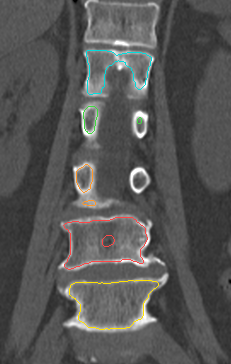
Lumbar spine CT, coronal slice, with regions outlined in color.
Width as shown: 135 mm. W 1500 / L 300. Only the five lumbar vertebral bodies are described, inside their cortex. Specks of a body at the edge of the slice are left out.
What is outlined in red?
The L4 body.
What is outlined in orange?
The cancellous bone of the L3 body.
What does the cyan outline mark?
The L1 body.
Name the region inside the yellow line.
The L5 body. Mean attenuation inside L5: about 160 HU.
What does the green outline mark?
The cancellous bone of the L2 body.